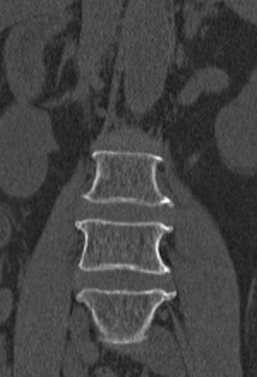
Lumbar spine CT, coronal slice.
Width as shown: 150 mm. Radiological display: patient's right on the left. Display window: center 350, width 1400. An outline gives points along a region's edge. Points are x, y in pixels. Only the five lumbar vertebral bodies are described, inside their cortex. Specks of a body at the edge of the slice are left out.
The slice cuts through L3, L4 and L5. Trabecular attenuation: 90 HU at L3, 90 HU at L4 and 90 HU at L5.
{"body of L3": "outline 100,152 149,154 157,158 152,178 161,203 89,199 100,174", "body of L4": "outline 90,220 115,225 158,223 165,231 156,243 156,251 165,271 154,273 122,264 83,269 88,236 80,224", "body of L5": "outline 86,290 127,293 160,291 166,298 153,308 137,339 121,342 109,340 94,311 80,299"}